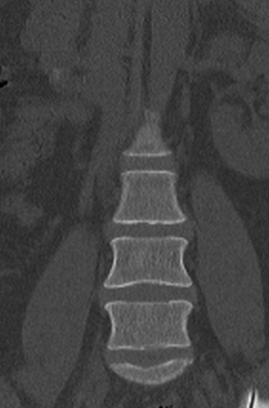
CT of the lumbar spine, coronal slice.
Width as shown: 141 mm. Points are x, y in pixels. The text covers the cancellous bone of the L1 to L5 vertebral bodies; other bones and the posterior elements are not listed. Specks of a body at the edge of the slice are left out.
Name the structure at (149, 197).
The body of L3.
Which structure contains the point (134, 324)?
The body of L5.
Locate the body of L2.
(147, 148).